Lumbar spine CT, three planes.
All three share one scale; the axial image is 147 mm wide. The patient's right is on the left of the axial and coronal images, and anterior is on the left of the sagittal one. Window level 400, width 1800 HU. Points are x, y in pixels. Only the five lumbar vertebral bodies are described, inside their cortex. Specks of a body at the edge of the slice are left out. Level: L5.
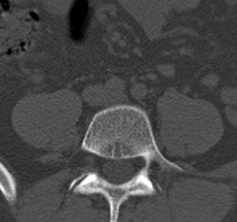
Image 1, axial: L5 body at (120, 132).
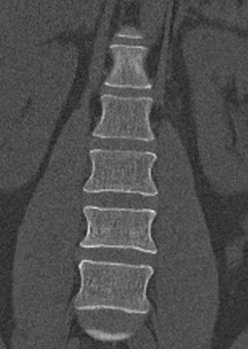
Image 2, coronal: L1 body at (128, 73); L2 body at (123, 117); L3 body at (112, 170); L4 body at (115, 227); L5 body at (123, 286).
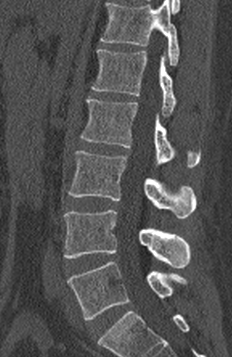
Image 3, sagittal: L1 body at (120, 72); L2 body at (109, 122); L3 body at (95, 175); L4 body at (86, 233); L5 body at (97, 290).
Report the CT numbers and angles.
Summary: The cancellous bone measures about 180 HU at L1, 190 HU at L2, 190 HU at L3, 200 HU at L4 and 200 HU at L5. Lordosis from the top of L1 to the bottom of L5 measures about 30°. Inside its endplates, L2 is about 24 mm high at the front, 24 mm centrally and 25 mm at the back. Heights of L3 within the cortex: about 27 mm anterior, 22 mm central, 24 mm posterior.